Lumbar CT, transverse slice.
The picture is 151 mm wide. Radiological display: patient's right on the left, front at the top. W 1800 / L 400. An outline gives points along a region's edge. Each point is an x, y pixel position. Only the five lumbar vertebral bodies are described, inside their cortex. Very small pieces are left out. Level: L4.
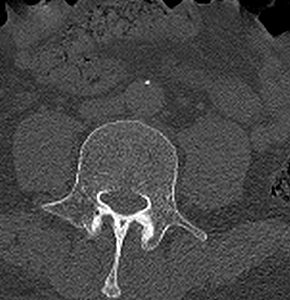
The L4 vertebral body is shown. Cross-sectional area of the cancellous bone of L4: about 16.2 cm². Mean attenuation inside L4: about 130 HU.
{"L4 body": "outline 117,122 137,122 159,132 172,145 176,172 172,197 166,203 151,201 127,184 89,197 76,191 86,142 100,128"}